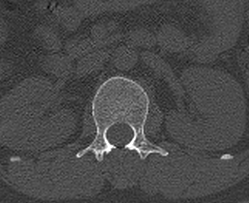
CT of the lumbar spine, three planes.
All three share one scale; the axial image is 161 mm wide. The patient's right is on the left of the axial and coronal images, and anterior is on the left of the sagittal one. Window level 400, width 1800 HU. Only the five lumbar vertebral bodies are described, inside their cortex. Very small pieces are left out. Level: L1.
Image 1, axial: L1, about 210 HU.
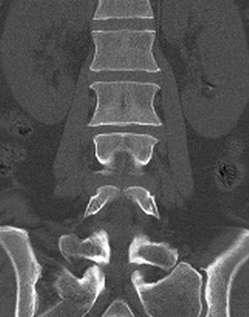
Image 2, coronal: L1, L2, L3 and L4.
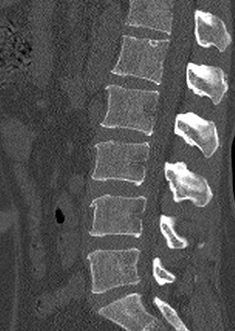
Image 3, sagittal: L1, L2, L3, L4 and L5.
Summary: The cancellous bone measures about 200 HU at L1, 210 HU at L2, 210 HU at L3, 210 HU at L4 and 230 HU at L5. Lordosis from the top of L1 to the bottom of L5 measures about 20°. Inside its endplates, L2 is about 26 mm high at the front, 24 mm centrally and 27 mm at the back. Inside its endplates, L1 is about 25 mm high at the front, 22 mm centrally and 27 mm at the back.